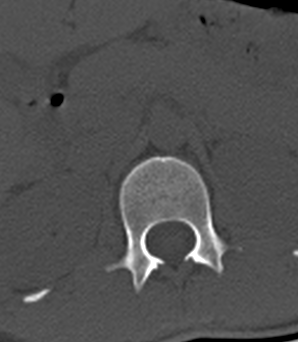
CT of the lumbar spine, axial slice.
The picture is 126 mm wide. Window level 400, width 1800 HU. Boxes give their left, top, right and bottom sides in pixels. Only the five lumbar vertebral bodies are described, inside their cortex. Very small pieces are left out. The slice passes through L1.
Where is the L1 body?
Box left=122, top=160, right=208, bottom=237.
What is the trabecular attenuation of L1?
Trabecular attenuation at L1 is about 270 HU.